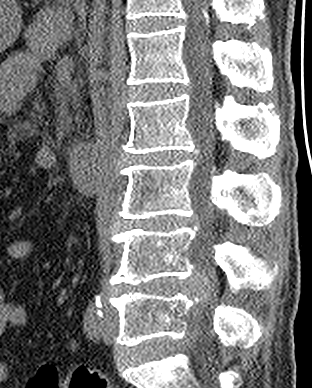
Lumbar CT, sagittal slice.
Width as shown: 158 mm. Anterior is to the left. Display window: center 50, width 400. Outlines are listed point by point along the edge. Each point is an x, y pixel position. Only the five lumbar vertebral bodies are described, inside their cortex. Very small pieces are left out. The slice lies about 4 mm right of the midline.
Lumbar vertebral bodies on this slice: L1, L2, L3, L4 and L5. The angle between the upper endplate of L1 and the lower endplate of L5 is under 10°. Heights of L2 within the cortex: about 24 mm anterior, 23 mm central, 25 mm posterior.
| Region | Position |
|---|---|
| L1 body | outline 180,30 179,59 185,80 130,82 135,65 130,35 145,37 |
| L2 body | outline 183,98 187,100 183,125 189,134 190,149 171,147 133,151 127,148 133,138 131,106 160,104 |
| L3 body | outline 187,164 191,166 185,186 189,199 188,213 168,210 145,216 124,214 135,191 132,169 |
| L4 body | outline 183,230 190,230 192,235 181,253 189,266 188,273 161,273 137,281 116,281 125,270 130,255 125,236 135,232 173,234 |
| L5 body | outline 128,295 161,299 183,297 189,302 181,317 183,333 180,336 153,334 133,343 120,342 123,313 118,301 |